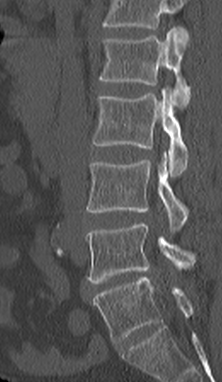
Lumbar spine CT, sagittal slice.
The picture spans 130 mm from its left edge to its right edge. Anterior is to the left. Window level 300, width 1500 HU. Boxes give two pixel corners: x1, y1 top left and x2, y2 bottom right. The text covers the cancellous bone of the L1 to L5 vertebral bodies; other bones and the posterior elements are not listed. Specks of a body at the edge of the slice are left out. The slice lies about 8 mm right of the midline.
The slice cuts through L1, L2, L3, L4 and L5. The cancellous bone measures about 130 HU at L1, 120 HU at L2, 130 HU at L3, 110 HU at L4 and 120 HU at L5.
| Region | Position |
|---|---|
| body of L1 | box x1=102 y1=38 x2=159 y2=83 |
| body of L2 | box x1=95 y1=96 x2=155 y2=147 |
| body of L3 | box x1=89 y1=163 x2=148 y2=211 |
| body of L4 | box x1=91 y1=225 x2=145 y2=282 |
| body of L5 | box x1=95 y1=280 x2=159 y2=340 |